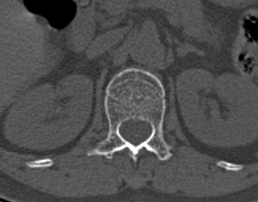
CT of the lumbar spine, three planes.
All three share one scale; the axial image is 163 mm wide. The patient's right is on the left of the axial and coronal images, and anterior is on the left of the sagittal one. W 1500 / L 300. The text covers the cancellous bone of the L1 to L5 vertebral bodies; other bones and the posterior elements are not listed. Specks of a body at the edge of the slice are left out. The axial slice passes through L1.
Image 1, axial: L1, about 110 HU.
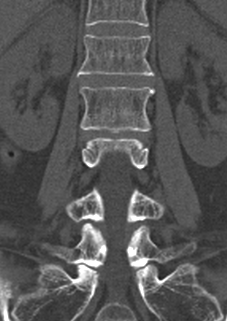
Image 2, coronal: L1, L2 and L3.
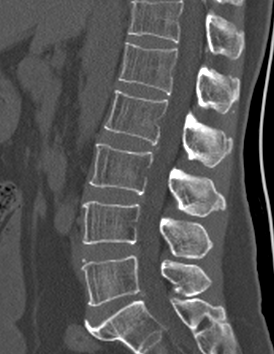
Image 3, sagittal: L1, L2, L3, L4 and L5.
The cancellous bone measures about 90 HU at L1, 90 HU at L2, 90 HU at L3, 100 HU at L4 and 120 HU at L5. The angle between the upper endplate of L1 and the lower endplate of L5 is about 20°. Inside its endplates, L4 is about 25 mm high at the front, 20 mm centrally and 22 mm at the back. Heights of L2 within the cortex: about 24 mm anterior, 22 mm central, 27 mm posterior.